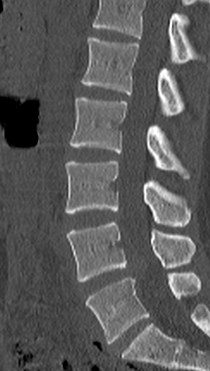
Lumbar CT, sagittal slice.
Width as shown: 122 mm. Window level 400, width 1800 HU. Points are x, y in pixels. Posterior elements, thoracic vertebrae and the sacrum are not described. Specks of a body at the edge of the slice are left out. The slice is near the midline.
The L1 vertebral body is at (109, 68).
Position of the L2 vertebral body: (97, 119).
L3 vertebral body: (87, 182).
L4 vertebral body: (90, 246).
L5 vertebral body: (116, 307).
- The slice cuts through L1, L2, L3, L4 and L5.
- The cancellous bone measures about 270 HU at L1, 280 HU at L2, 280 HU at L3, 270 HU at L4 and 320 HU at L5.